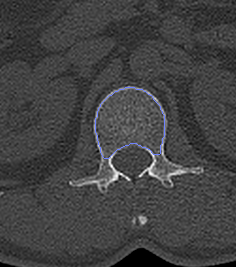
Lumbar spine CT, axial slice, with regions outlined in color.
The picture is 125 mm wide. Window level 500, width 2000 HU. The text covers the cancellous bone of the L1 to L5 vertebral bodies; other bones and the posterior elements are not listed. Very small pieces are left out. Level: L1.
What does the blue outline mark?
The L1 body.